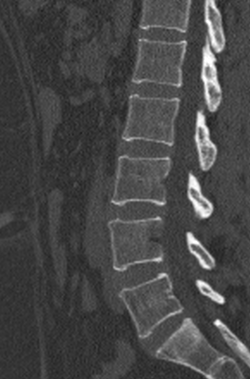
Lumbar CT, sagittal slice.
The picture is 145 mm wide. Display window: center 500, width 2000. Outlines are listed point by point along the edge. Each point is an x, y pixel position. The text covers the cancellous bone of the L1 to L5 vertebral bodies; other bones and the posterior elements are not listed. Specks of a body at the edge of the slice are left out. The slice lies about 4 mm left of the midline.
- Lumbar vertebral bodies on this slice: L1, L2, L3, L4 and L5.
- Trabecular attenuation: 140 HU at L1, 160 HU at L2, 150 HU at L3, 150 HU at L4 and 160 HU at L5.
- The angle between the upper endplate of L1 and the lower endplate of L5 is about 45°.
- Heights of L3 within the cortex: about 26 mm anterior, 22 mm central, 23 mm posterior.
Body of L1: outline 142,42 183,46 177,83 137,80.
Body of L2: outline 132,98 142,101 177,102 170,125 172,140 169,143 158,139 125,137 132,114.
Body of L3: outline 122,158 132,161 168,161 167,173 158,182 163,187 163,201 140,198 115,201.
Position of the body of L4: outline 148,220 160,221 160,230 148,239 160,246 160,257 134,261 117,268 111,224.
The body of L5 is at outline 161,277 167,277 168,295 179,303 179,309 169,310 146,335 141,335 139,325 122,292 155,282.